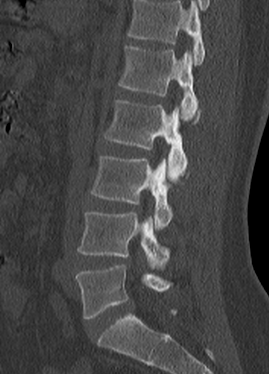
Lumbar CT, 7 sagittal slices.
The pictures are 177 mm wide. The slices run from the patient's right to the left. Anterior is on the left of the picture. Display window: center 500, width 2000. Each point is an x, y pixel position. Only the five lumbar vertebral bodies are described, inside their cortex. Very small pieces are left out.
Image 1, 12 mm right of the midline: L1 body at (149, 70); L2 body at (136, 124); L3 body at (120, 179); L4 body at (106, 235); L5 body at (100, 289).
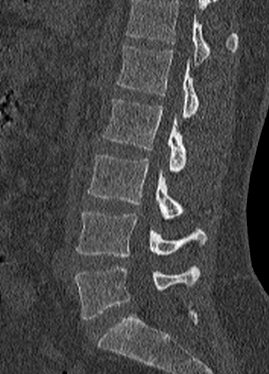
Image 2, 8 mm right of the midline: L1 body at (145, 70); L2 body at (132, 123); L3 body at (113, 179); L4 body at (103, 235); L5 body at (99, 290).
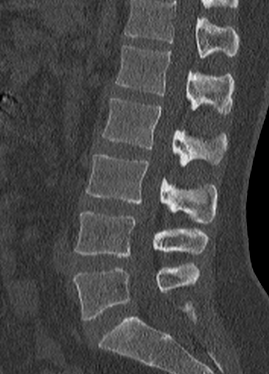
Image 3, 4 mm right of the midline: L1 body at (143, 70); L2 body at (130, 122); L3 body at (112, 179); L4 body at (100, 235); L5 body at (98, 290).
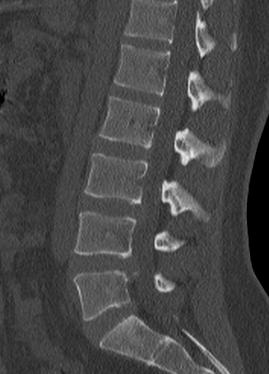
Image 4, near the midline: L1 body at (141, 69); L2 body at (127, 122); L3 body at (110, 179); L4 body at (99, 235); L5 body at (99, 290).
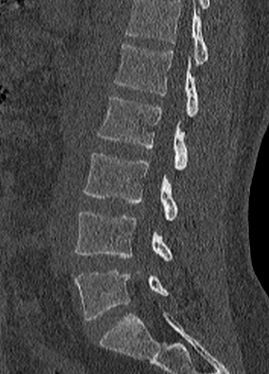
Image 5, 4 mm left of the midline: L1 body at (144, 69); L2 body at (127, 121); L3 body at (110, 179); L4 body at (98, 235); L5 body at (100, 290).
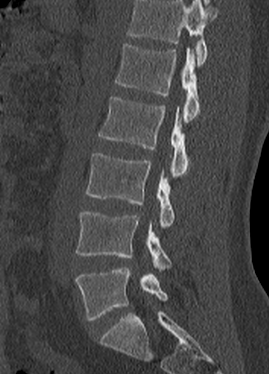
Image 6, 8 mm left of the midline: L1 body at (149, 70); L2 body at (134, 122); L3 body at (111, 179); L4 body at (100, 235); L5 body at (101, 290).
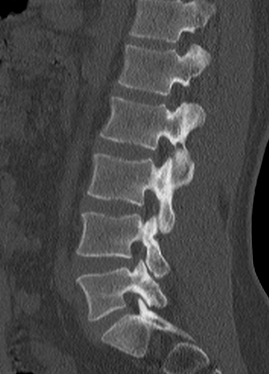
Image 7, 12 mm left of the midline: L1 body at (153, 70); L2 body at (133, 122); L3 body at (114, 179); L4 body at (103, 235); L5 body at (104, 289).
The cancellous bone measures about 190 HU at L1, 190 HU at L2, 180 HU at L3, 180 HU at L4 and 210 HU at L5. Lordosis from the top of L1 to the bottom of L5 measures about 30°. Heights of L5 within the cortex: about 30 mm anterior, 21 mm central, 21 mm posterior. Inside its endplates, L3 is about 26 mm high at the front, 26 mm centrally and 26 mm at the back.